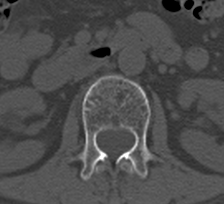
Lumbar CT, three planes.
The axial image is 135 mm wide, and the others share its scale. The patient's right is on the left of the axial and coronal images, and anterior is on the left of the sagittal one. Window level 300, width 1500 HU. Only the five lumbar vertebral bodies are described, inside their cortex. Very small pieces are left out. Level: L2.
Image 1, axial: L2, about 50 HU.
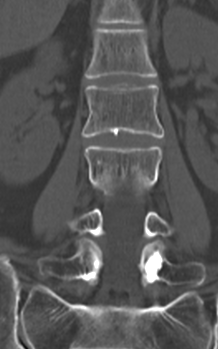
Image 2, coronal: L1, L2 and L3.
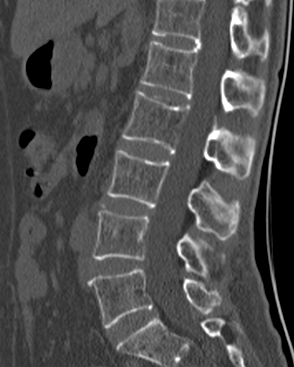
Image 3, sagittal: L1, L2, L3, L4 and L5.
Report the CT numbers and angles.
- Trabecular attenuation: 60 HU at L1, 60 HU at L2, 60 HU at L3, 70 HU at L4 and 70 HU at L5.
- Lordosis from the top of L1 to the bottom of L5 measures about 30°.
- Inside its endplates, L2 is about 26 mm high at the front, 21 mm centrally and 26 mm at the back.
- Heights of L5 within the cortex: about 29 mm anterior, 21 mm central, 23 mm posterior.